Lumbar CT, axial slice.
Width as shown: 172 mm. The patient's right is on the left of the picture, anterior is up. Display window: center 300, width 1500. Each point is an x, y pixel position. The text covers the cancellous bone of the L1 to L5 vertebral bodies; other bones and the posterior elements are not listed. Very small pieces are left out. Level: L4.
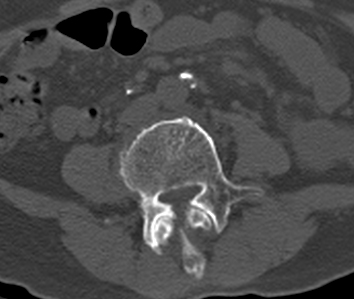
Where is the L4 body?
(173, 153).
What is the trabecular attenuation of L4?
Mean attenuation inside L4: about 110 HU.